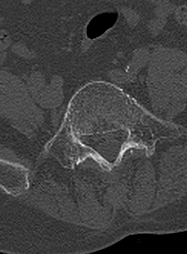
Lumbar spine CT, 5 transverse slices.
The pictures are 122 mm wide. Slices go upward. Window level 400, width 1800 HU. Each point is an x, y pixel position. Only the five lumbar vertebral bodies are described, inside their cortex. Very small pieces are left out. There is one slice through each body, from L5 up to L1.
Image 1, axial: body of L5 at (98, 107).
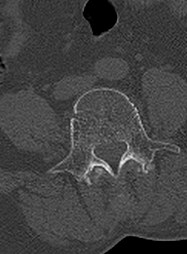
Image 2, axial: body of L4 at (101, 115).
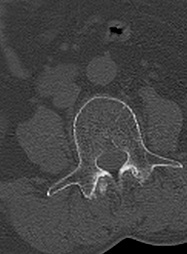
Image 3, axial: body of L3 at (103, 119).
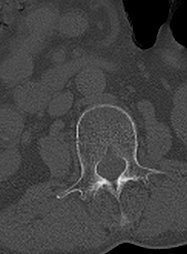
Image 4, axial: body of L2 at (101, 128).
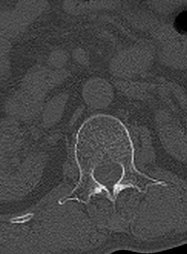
Image 5, axial: body of L1 at (101, 136).
Summary: The cancellous bone measures about 60 HU at L1, 50 HU at L2, 40 HU at L3, 50 HU at L4 and 50 HU at L5.